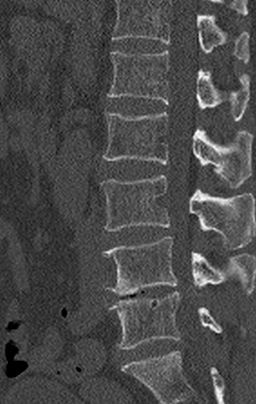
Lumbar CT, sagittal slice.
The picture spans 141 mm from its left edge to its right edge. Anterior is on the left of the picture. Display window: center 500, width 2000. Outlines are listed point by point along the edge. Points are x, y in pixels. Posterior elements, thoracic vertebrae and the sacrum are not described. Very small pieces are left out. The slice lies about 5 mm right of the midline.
- Lumbar vertebral bodies on this slice: L1, L2, L3, L4 and L5.
- The cancellous bone measures about 140 HU at L1, 120 HU at L2, 130 HU at L3, 110 HU at L4 and 130 HU at L5.
- Heights of L3 within the cortex: about 27 mm anterior, 22 mm central, 26 mm posterior.
Position of the L1 vertebral body: outline (114, 54) (166, 54) (166, 72) (163, 75) (166, 99) (127, 94) (111, 96) (117, 76).
Position of the L2 vertebral body: outline (109, 115) (137, 119) (165, 116) (165, 131) (156, 140) (165, 146) (166, 159) (107, 159) (112, 141).
L3 vertebral body: outline (158, 179) (165, 180) (165, 190) (154, 198) (154, 203) (165, 209) (166, 224) (130, 224) (117, 230) (106, 229) (110, 223) (110, 211) (104, 182).
The L4 vertebral body is at outline (164, 239) (172, 241) (168, 249) (168, 268) (174, 283) (146, 282) (118, 293) (116, 289) (121, 282) (121, 275) (119, 264) (112, 252) (119, 248) (148, 246).
Position of the L5 vertebral body: outline (175, 295) (177, 304) (172, 318) (177, 338) (151, 338) (129, 348) (121, 347) (124, 343) (124, 321) (115, 309) (121, 302) (148, 300) (152, 303).